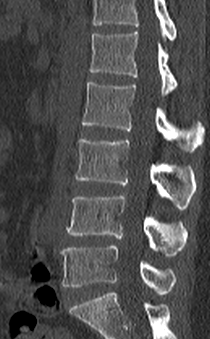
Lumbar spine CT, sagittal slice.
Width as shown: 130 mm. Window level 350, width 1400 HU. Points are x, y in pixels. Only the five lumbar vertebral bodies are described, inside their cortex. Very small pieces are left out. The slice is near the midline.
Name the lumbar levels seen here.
L1, L2, L3, L4 and L5.
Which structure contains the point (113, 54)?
The body of L1.
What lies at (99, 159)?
The body of L3.
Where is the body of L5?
(82, 265).
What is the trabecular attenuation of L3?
Mean attenuation inside L3: about 190 HU.
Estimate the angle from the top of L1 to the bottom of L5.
The angle from the top of L1 to the bottom of L5 measures less than 10°.